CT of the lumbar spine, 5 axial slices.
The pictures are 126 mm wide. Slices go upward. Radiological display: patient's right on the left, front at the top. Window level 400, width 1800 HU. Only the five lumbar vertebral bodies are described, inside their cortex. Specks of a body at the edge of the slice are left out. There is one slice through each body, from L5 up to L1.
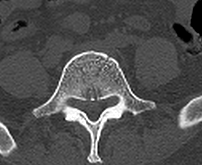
Image 1, axial: L5, about 290 HU.
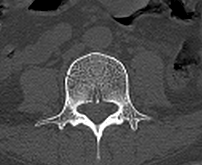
Image 2, axial: L4, about 250 HU.
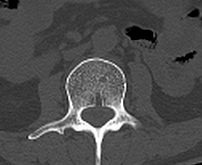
Image 3, axial: L3, about 230 HU.
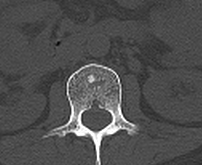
Image 4, axial: L2, about 240 HU.
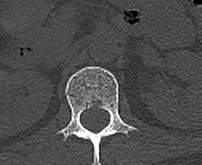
Image 5, axial: L1, about 250 HU.
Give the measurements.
Summary: Trabecular attenuation: 250 HU at L1, 260 HU at L2, 250 HU at L3, 260 HU at L4 and 290 HU at L5.